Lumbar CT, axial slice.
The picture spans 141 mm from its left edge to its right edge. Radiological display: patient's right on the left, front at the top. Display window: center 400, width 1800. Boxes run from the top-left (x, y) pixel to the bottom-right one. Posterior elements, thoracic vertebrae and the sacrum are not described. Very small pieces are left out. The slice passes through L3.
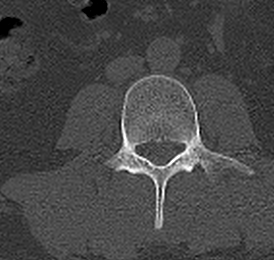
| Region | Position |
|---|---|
| L3 vertebral body | box (123, 77) to (197, 144) |
The slice cuts through the L3 vertebral body. Cross-sectional area of the cancellous bone of L3: about 10.7 cm². Mean attenuation inside L3: about 200 HU.